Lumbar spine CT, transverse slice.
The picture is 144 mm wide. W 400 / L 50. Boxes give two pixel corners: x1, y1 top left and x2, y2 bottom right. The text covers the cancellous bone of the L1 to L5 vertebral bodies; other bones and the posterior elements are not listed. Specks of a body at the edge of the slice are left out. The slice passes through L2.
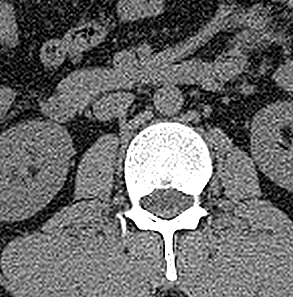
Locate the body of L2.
Box x1=127 y1=125 x2=210 y2=192.